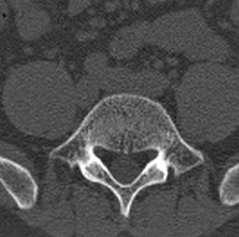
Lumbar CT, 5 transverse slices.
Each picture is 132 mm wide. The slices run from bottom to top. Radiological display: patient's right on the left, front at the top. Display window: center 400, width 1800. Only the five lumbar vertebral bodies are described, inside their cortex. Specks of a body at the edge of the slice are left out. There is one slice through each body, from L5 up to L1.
Image 1, axial: L5, about 180 HU.
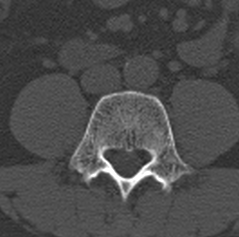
Image 2, axial: L4, about 190 HU.
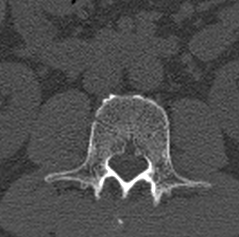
Image 3, axial: L3, about 160 HU.
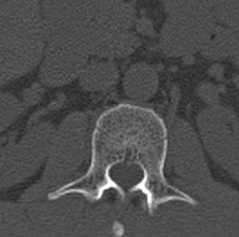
Image 4, axial: L2, about 170 HU.
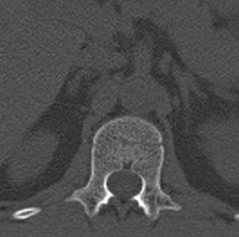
Image 5, axial: L1, about 180 HU.
Trabecular attenuation: 170 HU at L1, 170 HU at L2, 160 HU at L3, 170 HU at L4 and 170 HU at L5.